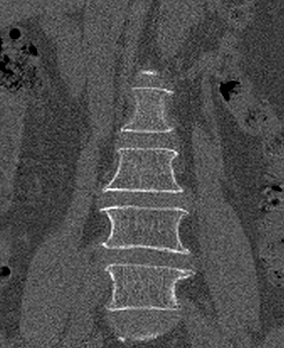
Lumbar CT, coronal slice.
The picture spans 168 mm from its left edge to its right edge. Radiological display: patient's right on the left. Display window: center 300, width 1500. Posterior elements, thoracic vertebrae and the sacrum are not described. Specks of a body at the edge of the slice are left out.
Lumbar vertebral bodies on this slice: L2, L3, L4 and L5. The cancellous bone measures about 130 HU at L2, 110 HU at L3, 80 HU at L4 and 110 HU at L5.